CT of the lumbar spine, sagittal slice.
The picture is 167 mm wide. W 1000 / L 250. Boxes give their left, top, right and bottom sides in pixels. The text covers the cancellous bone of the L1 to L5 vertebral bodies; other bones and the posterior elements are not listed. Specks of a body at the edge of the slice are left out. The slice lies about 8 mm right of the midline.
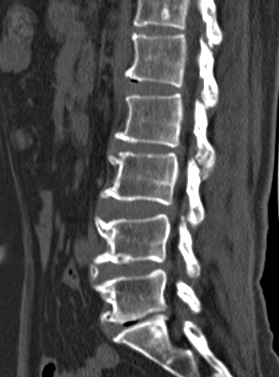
Lumbar vertebral bodies on this slice: L1, L2, L3, L4 and L5. Trabecular attenuation: 140 HU at L1, 120 HU at L2, 140 HU at L3, 100 HU at L4 and 100 HU at L5.
Position of the L1 body: box left=131, top=36, right=182, bottom=84.
Position of the L2 body: box left=118, top=97, right=179, bottom=145.
The L3 body is at box left=113, top=155, right=175, bottom=202.
L4 body: box left=104, top=216, right=166, bottom=260.
The L5 body appears in 2 pieces: box left=104, top=283, right=114, bottom=301; box left=108, top=272, right=163, bottom=321.